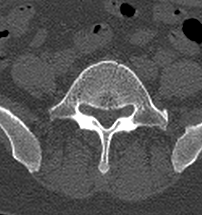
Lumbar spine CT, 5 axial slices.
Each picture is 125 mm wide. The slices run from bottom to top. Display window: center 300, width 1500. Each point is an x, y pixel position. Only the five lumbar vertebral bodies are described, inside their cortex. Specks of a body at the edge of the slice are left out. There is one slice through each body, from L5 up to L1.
Image 1, axial: L5 vertebral body at (106, 85).
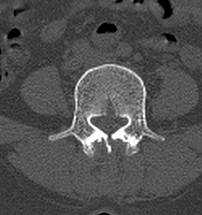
Image 2, axial: L4 vertebral body at (109, 88).
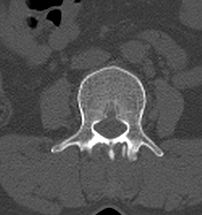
Image 3, axial: L3 vertebral body at (109, 90).
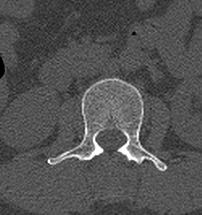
Image 4, axial: L2 vertebral body at (110, 102).
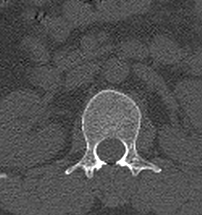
Image 5, axial: L1 vertebral body at (110, 114).
Summary: The cancellous bone measures about 200 HU at L1, 210 HU at L2, 210 HU at L3, 210 HU at L4 and 230 HU at L5.